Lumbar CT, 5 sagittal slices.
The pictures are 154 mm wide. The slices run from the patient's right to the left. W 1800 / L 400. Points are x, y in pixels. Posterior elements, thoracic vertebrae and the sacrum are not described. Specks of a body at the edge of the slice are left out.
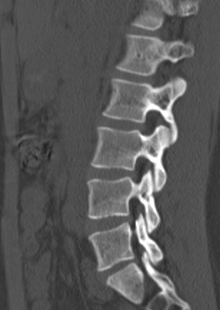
Image 1, 12 mm right of the midline: L1 vertebral body at (139, 62); L2 vertebral body at (131, 101); L3 vertebral body at (117, 148); L4 vertebral body at (107, 197); L5 vertebral body at (112, 245).
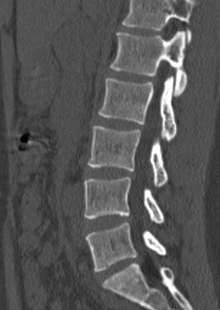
Image 2, 6 mm right of the midline: L1 vertebral body at (137, 55); L2 vertebral body at (122, 102); L3 vertebral body at (111, 148); L4 vertebral body at (102, 197); L5 vertebral body at (108, 246).
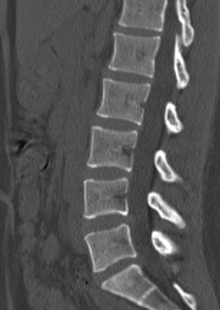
Image 3, near the midline: L1 vertebral body at (133, 55); L2 vertebral body at (120, 102); L3 vertebral body at (108, 146); L4 vertebral body at (101, 197); L5 vertebral body at (107, 246).
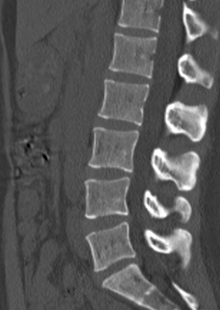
Image 4, 6 mm left of the midline: L1 vertebral body at (131, 53); L2 vertebral body at (122, 102); L3 vertebral body at (112, 148); L4 vertebral body at (103, 197); L5 vertebral body at (109, 245).
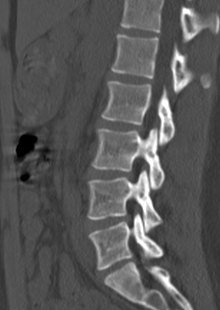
Image 5, 12 mm left of the midline: L1 vertebral body at (135, 56); L2 vertebral body at (127, 102); L3 vertebral body at (117, 149); L4 vertebral body at (108, 197); L5 vertebral body at (111, 244).
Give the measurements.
Summary: The cancellous bone measures about 230 HU at L1, 230 HU at L2, 240 HU at L3, 240 HU at L4 and 260 HU at L5. Lordosis from the top of L1 to the bottom of L5 measures about 25°. Heights of L4 within the cortex: about 24 mm anterior, 21 mm central, 22 mm posterior. Heights of L2 within the cortex: about 24 mm anterior, 24 mm central, 26 mm posterior.